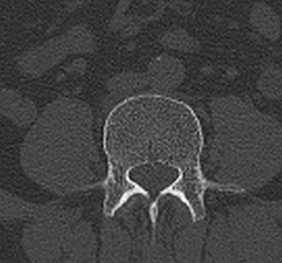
Lumbar CT, transverse slice.
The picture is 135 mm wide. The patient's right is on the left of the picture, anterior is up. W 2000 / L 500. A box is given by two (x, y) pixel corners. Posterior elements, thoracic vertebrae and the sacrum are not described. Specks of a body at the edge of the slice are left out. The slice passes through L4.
The L4 vertebral body is shown. Cross-sectional area of the cancellous bone of L4: about 13.2 cm².
The body of L4 is at box (106, 97)-(202, 177).